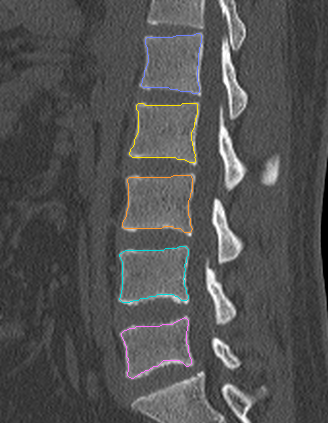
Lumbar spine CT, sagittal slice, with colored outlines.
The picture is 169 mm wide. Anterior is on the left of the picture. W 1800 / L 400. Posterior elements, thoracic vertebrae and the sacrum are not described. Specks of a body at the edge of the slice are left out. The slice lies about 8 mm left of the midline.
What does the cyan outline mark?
The body of L4. The cancellous bone of L4 measures about 240 HU.
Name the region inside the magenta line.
The body of L5. The cancellous bone of L5 measures about 230 HU.
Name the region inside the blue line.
The body of L1.
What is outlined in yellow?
The cancellous bone of the body of L2.
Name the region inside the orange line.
The cancellous bone of the body of L3. The cancellous bone of L3 measures about 250 HU.